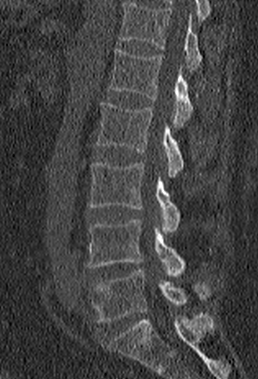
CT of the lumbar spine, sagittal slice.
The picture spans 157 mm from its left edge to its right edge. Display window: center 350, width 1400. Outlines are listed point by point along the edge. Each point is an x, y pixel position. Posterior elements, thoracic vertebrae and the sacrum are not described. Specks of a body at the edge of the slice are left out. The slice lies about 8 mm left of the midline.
The slice shows the L1, L2, L3, L4 and L5 vertebral bodies. Trabecular attenuation: 100 HU at L1, 90 HU at L2, 90 HU at L3, 80 HU at L4 and 100 HU at L5.
The L1 vertebral body is at outline 117,51 137,57 160,57 155,76 154,99 148,95 109,88 116,68.
L2 vertebral body: outline 104,105 126,111 151,110 142,151 98,144 104,126.
L3 vertebral body: outline 95,164 106,167 140,165 142,174 138,187 139,207 92,206.
Position of the L4 vertebral body: outline 135,221 139,224 139,262 120,260 90,267 92,226 126,226.
The L5 vertebral body is at outline 137,272 142,272 141,294 146,310 103,321 95,305 98,287.